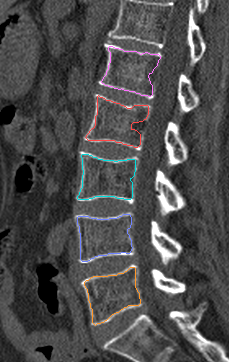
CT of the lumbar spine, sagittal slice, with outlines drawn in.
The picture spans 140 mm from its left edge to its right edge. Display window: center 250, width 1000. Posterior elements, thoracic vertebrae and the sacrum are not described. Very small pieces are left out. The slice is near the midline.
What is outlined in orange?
The L5 vertebral body.
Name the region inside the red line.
The L2 vertebral body. Mean attenuation inside L2: about 80 HU.
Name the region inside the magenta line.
The cancellous bone of the L1 vertebral body. Mean attenuation inside L1: about 100 HU.
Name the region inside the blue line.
The cancellous bone of the L4 vertebral body.
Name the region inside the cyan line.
The L3 vertebral body. Trabecular attenuation at L3 is about 60 HU.